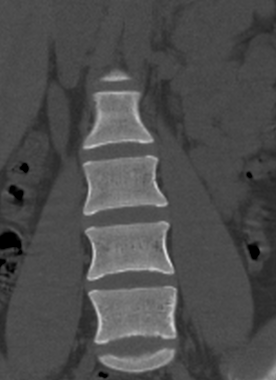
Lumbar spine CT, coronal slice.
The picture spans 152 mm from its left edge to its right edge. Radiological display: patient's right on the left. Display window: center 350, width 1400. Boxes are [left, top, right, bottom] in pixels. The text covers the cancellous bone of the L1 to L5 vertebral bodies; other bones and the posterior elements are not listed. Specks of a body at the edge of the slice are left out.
Position of the L2 vertebral body: box [86, 92, 150, 147].
L3 vertebral body: box [85, 157, 165, 214].
Position of the L4 vertebral body: box [88, 223, 172, 279].
Position of the L5 vertebral body: box [91, 288, 174, 343].
The slice cuts through L2, L3, L4 and L5. The cancellous bone measures about 280 HU at L2, 270 HU at L3, 280 HU at L4 and 280 HU at L5.